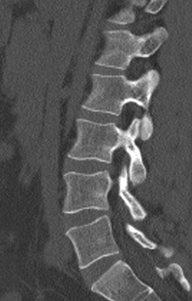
Lumbar CT, 5 sagittal slices.
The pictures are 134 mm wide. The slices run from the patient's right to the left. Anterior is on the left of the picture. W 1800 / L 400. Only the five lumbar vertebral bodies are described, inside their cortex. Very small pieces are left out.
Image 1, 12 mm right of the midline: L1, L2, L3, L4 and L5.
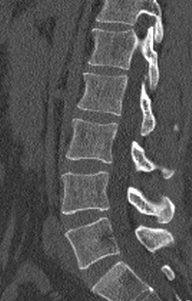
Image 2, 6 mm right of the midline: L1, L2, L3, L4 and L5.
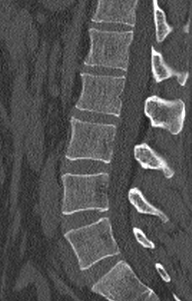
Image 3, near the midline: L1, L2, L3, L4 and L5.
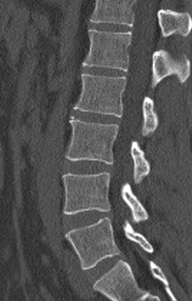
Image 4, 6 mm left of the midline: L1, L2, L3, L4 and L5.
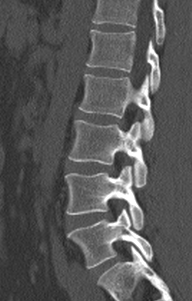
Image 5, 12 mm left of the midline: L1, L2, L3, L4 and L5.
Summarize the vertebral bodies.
The cancellous bone measures about 180 HU at L1, 190 HU at L2, 190 HU at L3, 200 HU at L4 and 200 HU at L5. The angle between the upper endplate of L1 and the lower endplate of L5 is about 30°. Heights of L1 within the cortex: about 24 mm anterior, 22 mm central, 24 mm posterior. Inside its endplates, L3 is about 27 mm high at the front, 22 mm centrally and 24 mm at the back.